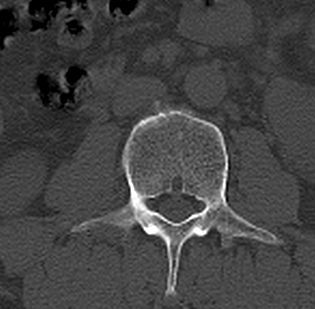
Lumbar CT, axial slice.
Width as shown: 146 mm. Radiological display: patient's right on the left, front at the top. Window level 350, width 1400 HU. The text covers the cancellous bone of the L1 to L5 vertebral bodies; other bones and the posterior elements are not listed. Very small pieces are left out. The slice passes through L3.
The L3 vertebral body is shown. The cancellous bone of L3 covers about 14.6 cm² here. Trabecular attenuation at L3 is about 120 HU.